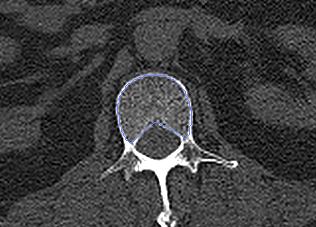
CT of the lumbar spine, axial slice, with regions outlined in color.
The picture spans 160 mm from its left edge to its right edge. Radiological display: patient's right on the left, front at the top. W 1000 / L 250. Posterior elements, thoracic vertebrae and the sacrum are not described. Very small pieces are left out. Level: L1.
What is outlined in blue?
The cancellous bone of the body of L1.